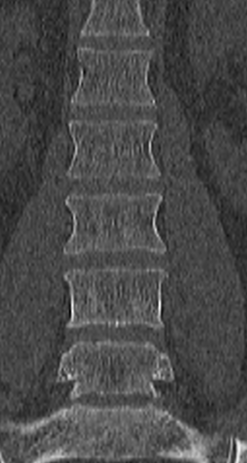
CT of the lumbar spine, coronal slice.
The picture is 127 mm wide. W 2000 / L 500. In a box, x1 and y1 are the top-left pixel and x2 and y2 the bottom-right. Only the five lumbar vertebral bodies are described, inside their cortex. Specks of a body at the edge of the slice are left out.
{"L1 vertebral body": "box x1=74 y1=48 x2=153 y2=103", "L2 vertebral body": "box x1=67 y1=124 x2=157 y2=178", "L3 vertebral body": "box x1=65 y1=194 x2=164 y2=254", "L4 vertebral body": "box x1=68 y1=269 x2=164 y2=328", "L5 vertebral body": "box x1=62 y1=345 x2=169 y2=398"}
The slice shows the L1, L2, L3, L4 and L5 vertebral bodies. The cancellous bone measures about 120 HU at L1, 130 HU at L2, 140 HU at L3, 180 HU at L4 and 160 HU at L5.